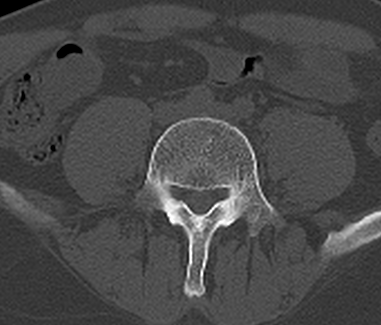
CT of the lumbar spine, transverse slice.
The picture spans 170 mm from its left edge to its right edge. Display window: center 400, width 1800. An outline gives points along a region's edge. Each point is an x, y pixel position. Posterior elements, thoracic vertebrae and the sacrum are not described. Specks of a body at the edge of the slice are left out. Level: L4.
- The slice cuts through the L4 vertebral body.
- Here it is about 49 mm across and 34 mm from front to back.
- The cancellous bone of L4 measures about 170 HU.
The L4 body is at outline 195,119 221,121 241,134 255,160 258,197 234,195 227,186 148,186 153,152 163,136.